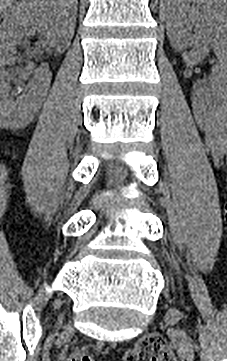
CT of the lumbar spine, coronal slice.
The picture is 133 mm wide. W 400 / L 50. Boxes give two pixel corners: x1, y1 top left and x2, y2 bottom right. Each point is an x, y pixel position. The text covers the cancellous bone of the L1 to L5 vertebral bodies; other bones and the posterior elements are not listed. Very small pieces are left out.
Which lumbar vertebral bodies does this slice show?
L1, L2, L3, L4 and L5.
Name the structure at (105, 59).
The body of L1.
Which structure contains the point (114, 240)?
The body of L4.
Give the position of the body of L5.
Box x1=65 y1=258 x2=161 y2=313.
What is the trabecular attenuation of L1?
Mean attenuation inside L1: about 160 HU.